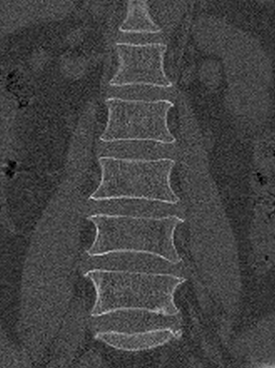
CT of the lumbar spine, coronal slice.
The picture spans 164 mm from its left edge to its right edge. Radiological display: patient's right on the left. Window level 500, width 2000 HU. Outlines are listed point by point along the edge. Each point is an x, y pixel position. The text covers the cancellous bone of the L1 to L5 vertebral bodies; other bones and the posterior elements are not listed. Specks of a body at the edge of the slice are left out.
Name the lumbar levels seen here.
L1, L2, L3, L4 and L5.
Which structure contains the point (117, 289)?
The L5 vertebral body.
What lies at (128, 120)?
The L2 vertebral body.
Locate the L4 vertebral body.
Outline 97,215 135,219 175,217 178,221 170,239 179,260 172,262 158,252 131,249 90,254 98,234 92,217.
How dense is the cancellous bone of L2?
Trabecular attenuation at L2 is about 110 HU.